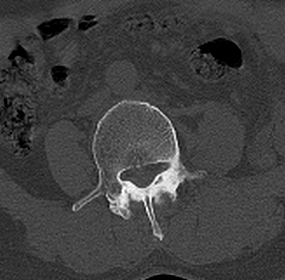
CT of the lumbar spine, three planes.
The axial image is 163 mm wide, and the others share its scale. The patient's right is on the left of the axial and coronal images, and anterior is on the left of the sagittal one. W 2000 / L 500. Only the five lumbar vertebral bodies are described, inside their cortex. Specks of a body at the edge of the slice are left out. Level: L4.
Image 1, axial: L4, about 150 HU.
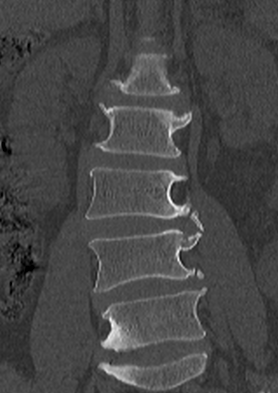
Image 2, coronal: L1, L2, L3, L4 and L5.
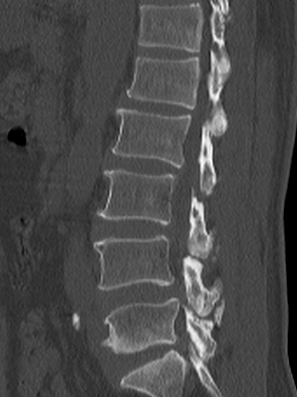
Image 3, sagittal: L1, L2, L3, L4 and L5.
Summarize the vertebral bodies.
- Trabecular attenuation: 170 HU at L1, 160 HU at L2, 150 HU at L3, 140 HU at L4 and 170 HU at L5.
- Lordosis from the top of L1 to the bottom of L5 measures about 15°.
- In the coronal plane L2 and L4 are tilted about 11° against each other.
- Heights of L5 within the cortex: about 25 mm anterior, 20 mm central, 22 mm posterior.
- Inside its endplates, L3 is about 27 mm high at the front, 23 mm centrally and 27 mm at the back.